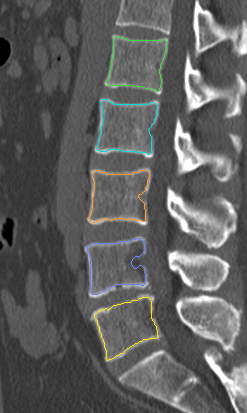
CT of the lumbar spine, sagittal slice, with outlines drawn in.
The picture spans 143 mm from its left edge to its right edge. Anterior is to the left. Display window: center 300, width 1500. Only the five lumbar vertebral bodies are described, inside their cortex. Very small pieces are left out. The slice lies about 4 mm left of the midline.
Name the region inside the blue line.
The cancellous bone of the L4 vertebral body. Mean attenuation inside L4: about 130 HU.
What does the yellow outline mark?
The L5 vertebral body. Trabecular attenuation at L5 is about 130 HU.
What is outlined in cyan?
The cancellous bone of the L2 vertebral body. The cancellous bone of L2 measures about 160 HU.
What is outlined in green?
The cancellous bone of the L1 vertebral body. The cancellous bone of L1 measures about 160 HU.
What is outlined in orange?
The L3 vertebral body. Mean attenuation inside L3: about 140 HU.